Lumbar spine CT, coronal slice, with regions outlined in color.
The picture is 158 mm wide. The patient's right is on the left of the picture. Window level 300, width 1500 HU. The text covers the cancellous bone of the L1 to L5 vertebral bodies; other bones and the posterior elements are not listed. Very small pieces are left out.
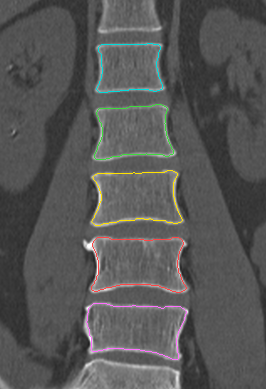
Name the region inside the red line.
The L4 body. Trabecular attenuation at L4 is about 140 HU.
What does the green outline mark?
The L2 body. The cancellous bone of L2 measures about 140 HU.
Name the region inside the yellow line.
The L3 body. The cancellous bone of L3 measures about 150 HU.
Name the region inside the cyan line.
The L1 body.
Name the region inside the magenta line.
The L5 body.